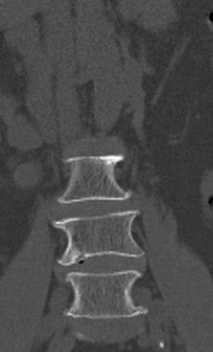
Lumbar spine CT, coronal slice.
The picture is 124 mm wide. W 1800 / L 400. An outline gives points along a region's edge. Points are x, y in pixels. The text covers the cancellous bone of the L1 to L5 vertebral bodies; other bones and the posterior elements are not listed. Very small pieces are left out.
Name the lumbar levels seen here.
L3, L4 and L5.
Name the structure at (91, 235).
The L4 body.
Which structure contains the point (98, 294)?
The L5 body.
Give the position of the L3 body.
Outline 78,158 104,160 112,181 125,197 91,197 63,202 62,198 70,190 77,174 77,168 71,161.
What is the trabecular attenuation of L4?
The cancellous bone of L4 measures about 90 HU.